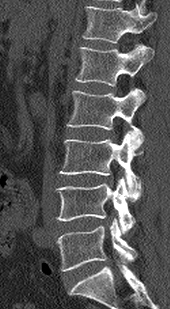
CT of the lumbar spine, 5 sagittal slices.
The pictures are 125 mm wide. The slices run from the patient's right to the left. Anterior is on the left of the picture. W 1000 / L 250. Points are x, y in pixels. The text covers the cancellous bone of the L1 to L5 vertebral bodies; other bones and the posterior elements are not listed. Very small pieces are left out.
Image 1, 12 mm right of the midline: L1 vertebral body at (99, 65); L2 vertebral body at (91, 110); L3 vertebral body at (83, 156); L4 vertebral body at (76, 202); L5 vertebral body at (76, 247).
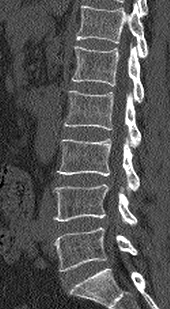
Image 2, 6 mm right of the midline: L1 vertebral body at (93, 65); L2 vertebral body at (86, 110); L3 vertebral body at (78, 156); L4 vertebral body at (73, 202); L5 vertebral body at (73, 249).
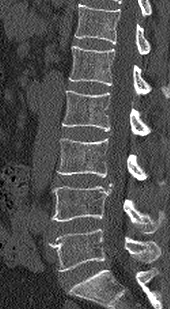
Image 3, near the midline: L1 vertebral body at (88, 65); L2 vertebral body at (82, 110); L3 vertebral body at (76, 157); L4 vertebral body at (71, 202); L5 vertebral body at (73, 248).
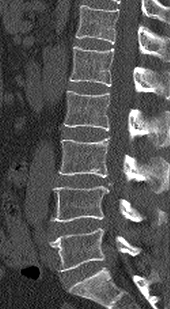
Image 4, 6 mm left of the midline: L1 vertebral body at (89, 65); L2 vertebral body at (83, 110); L3 vertebral body at (79, 157); L4 vertebral body at (73, 203); L5 vertebral body at (74, 249).
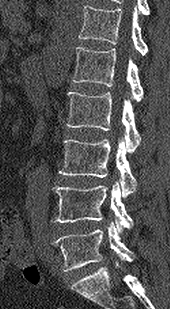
Image 5, 12 mm left of the midline: L1 vertebral body at (92, 66); L2 vertebral body at (86, 111); L3 vertebral body at (82, 158); L4 vertebral body at (75, 203); L5 vertebral body at (78, 249).
Summary: The cancellous bone measures about 120 HU at L1, 120 HU at L2, 100 HU at L3, 90 HU at L4 and 110 HU at L5. Lordosis from the top of L1 to the bottom of L5 measures about 25°. Heights of L1 within the cortex: about 24 mm anterior, 21 mm central, 24 mm posterior. Inside its endplates, L5 is about 24 mm high at the front, 19 mm centrally and 22 mm at the back.